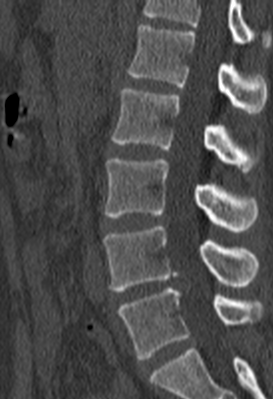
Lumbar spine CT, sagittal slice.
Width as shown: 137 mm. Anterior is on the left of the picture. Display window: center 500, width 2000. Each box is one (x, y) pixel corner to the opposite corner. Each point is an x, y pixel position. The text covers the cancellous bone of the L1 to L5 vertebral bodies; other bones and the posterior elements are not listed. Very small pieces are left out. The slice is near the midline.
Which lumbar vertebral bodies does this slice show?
L1, L2, L3, L4 and L5.
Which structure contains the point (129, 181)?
The L3 vertebral body.
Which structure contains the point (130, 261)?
The L4 vertebral body.
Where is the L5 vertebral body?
Box (121, 290) to (187, 358).
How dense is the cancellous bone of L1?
Trabecular attenuation at L1 is about 240 HU.
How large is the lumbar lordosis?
Lordosis from the top of L1 to the bottom of L5 measures about 25°.